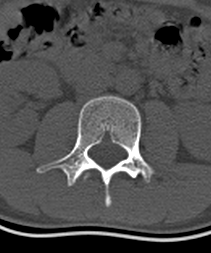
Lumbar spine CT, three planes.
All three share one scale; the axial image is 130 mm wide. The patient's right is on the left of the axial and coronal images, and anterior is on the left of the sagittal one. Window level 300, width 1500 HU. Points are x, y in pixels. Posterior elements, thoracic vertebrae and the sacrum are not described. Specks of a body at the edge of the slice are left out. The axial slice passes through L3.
Image 1, axial: L3 body at (119, 118).
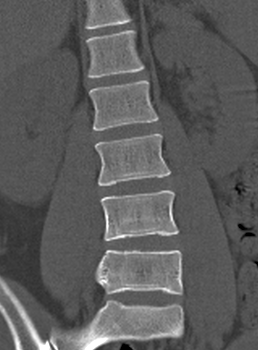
Image 2, coronal: L1 body at (115, 53); L2 body at (127, 104); L3 body at (134, 158); L4 body at (148, 213); L5 body at (123, 271).
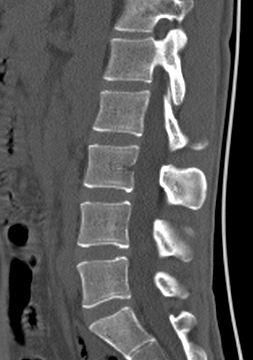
Image 3, sagittal: L1 body at (131, 59); L2 body at (120, 111); L3 body at (107, 165); L4 body at (102, 223); L5 body at (101, 279).
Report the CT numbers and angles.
Trabecular attenuation: 220 HU at L1, 220 HU at L2, 220 HU at L3, 230 HU at L4 and 250 HU at L5. Lordosis from the top of L1 to the bottom of L5 measures about 15°. Heights of L2 within the cortex: about 22 mm anterior, 22 mm central, 24 mm posterior. Inside its endplates, L5 is about 26 mm high at the front, 20 mm centrally and 22 mm at the back.